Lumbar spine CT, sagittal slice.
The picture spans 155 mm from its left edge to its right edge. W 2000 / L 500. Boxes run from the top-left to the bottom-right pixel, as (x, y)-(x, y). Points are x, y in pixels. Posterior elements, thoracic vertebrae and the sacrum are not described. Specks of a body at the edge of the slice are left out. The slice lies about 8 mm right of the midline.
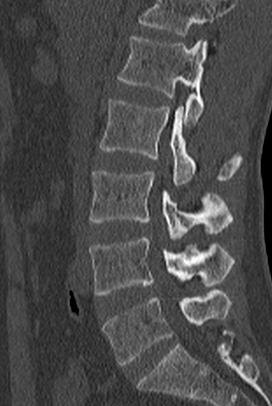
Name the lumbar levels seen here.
L1, L2, L3, L4 and L5.
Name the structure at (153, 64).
The body of L1.
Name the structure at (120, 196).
The body of L3.
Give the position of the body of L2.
Box (101, 99)-(168, 156).
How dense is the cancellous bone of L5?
The cancellous bone of L5 measures about 180 HU.